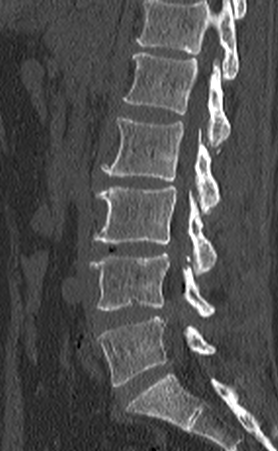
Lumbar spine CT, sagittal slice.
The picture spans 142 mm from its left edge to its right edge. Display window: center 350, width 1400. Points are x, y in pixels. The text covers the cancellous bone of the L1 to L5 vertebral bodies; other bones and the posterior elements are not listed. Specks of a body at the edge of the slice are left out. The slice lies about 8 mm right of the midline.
The slice cuts through L1, L2, L3, L4 and L5.
Position of the L1 vertebral body: (159, 81).
L2 vertebral body: (146, 150).
L3 vertebral body: (134, 214).
Position of the L4 vertebral body: (123, 280).
The L5 vertebral body is at (133, 348).